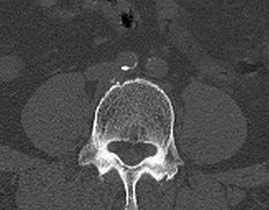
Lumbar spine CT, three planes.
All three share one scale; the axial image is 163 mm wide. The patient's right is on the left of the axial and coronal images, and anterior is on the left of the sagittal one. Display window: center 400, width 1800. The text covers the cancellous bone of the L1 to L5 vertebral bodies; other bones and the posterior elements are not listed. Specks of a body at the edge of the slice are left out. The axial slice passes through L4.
Image 1, axial: L4, about 160 HU.
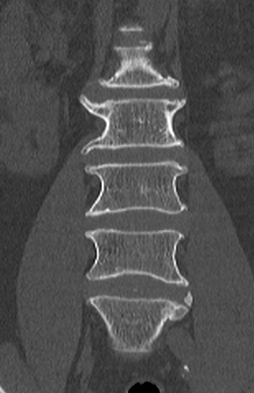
Image 2, coronal: L1, L2, L3, L4 and L5.
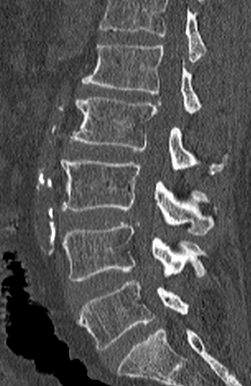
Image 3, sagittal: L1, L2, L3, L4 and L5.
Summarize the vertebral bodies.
The cancellous bone measures about 140 HU at L1, 170 HU at L2, 160 HU at L3, 150 HU at L4 and 170 HU at L5. Lordosis from the top of L1 to the bottom of L5 measures about 35°. Heights of L4 within the cortex: about 30 mm anterior, 22 mm central, 26 mm posterior. Inside its endplates, L2 is about 27 mm high at the front, 25 mm centrally and 28 mm at the back.